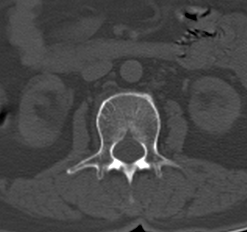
CT of the lumbar spine, three planes.
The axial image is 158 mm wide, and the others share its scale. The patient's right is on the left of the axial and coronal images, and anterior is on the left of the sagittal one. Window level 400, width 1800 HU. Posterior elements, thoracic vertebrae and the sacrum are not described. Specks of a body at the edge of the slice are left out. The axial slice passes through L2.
Image 1, axial: L2, about 150 HU.
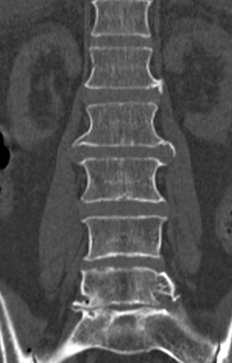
Image 2, coronal: L1, L2, L3, L4 and L5.
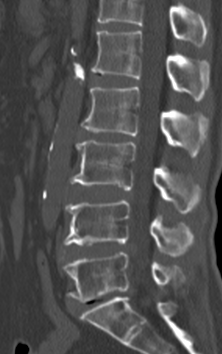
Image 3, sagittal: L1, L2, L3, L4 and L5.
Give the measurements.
Summary: The cancellous bone measures about 130 HU at L1, 120 HU at L2, 120 HU at L3, 100 HU at L4 and 120 HU at L5. The angle between the upper endplate of L1 and the lower endplate of L5 is about 15°. Inside its endplates, L3 is about 27 mm high at the front, 24 mm centrally and 28 mm at the back. Inside its endplates, L5 is about 24 mm high at the front, 20 mm centrally and 22 mm at the back.